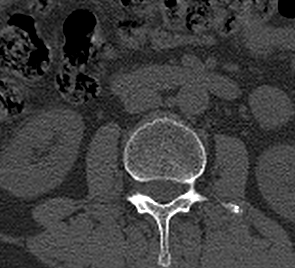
Lumbar spine CT, transverse slice.
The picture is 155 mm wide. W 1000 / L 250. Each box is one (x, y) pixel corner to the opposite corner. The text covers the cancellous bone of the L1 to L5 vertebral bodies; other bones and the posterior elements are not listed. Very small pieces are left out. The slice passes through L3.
{"L3 vertebral body": "box (126, 120) to (204, 180)"}
The slice cuts through the L3 vertebral body. It measures about 41 mm across and 32 mm from front to back on this slice. Mean attenuation inside L3: about 80 HU.